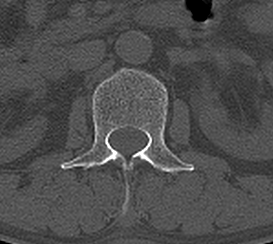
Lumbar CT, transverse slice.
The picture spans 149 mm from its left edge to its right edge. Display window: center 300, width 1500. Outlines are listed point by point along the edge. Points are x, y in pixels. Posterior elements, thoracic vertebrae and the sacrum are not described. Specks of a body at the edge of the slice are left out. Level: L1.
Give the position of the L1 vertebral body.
Outline 122,71 145,74 163,86 165,116 160,137 133,124 118,126 105,137 98,136 94,111 97,89.
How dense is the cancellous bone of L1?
Mean attenuation inside L1: about 100 HU.